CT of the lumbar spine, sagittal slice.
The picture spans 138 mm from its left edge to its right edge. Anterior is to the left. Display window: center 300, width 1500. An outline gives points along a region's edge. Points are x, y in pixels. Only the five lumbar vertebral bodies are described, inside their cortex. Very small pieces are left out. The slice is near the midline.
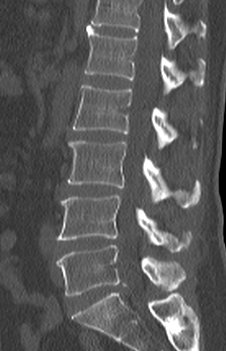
- The slice shows the L1, L2, L3, L4 and L5 vertebral bodies.
- The angle between the upper endplate of L1 and the lower endplate of L5 is about 20°.
Position of the body of L1: outline 92,33 99,37 136,41 131,56 132,78 104,73 86,73 93,50 90,40.
Position of the body of L2: outline 84,86 113,93 130,92 129,104 122,111 126,116 125,132 108,129 81,131 75,129 83,103.
Position of the body of L3: outline 77,142 101,145 124,144 124,156 120,164 123,185 103,183 73,185 70,182 76,158 73,144.
The body of L4 is at outline 72,198 118,198 112,219 116,235 88,234 64,239 66,202.
Position of the body of L5: outline 109,247 114,248 113,265 118,282 114,285 96,285 67,296 67,278 61,265 62,260 74,253 105,250.